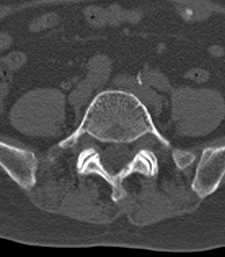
CT of the lumbar spine, 5 axial slices.
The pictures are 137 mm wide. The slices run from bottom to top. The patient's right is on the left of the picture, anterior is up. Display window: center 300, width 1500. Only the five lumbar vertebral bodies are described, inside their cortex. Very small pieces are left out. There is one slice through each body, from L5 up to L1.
Image 1, axial: L5, about 110 HU.
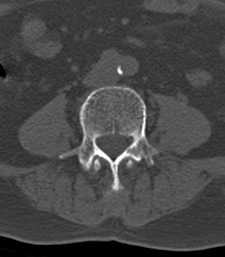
Image 2, axial: L4, about 100 HU.
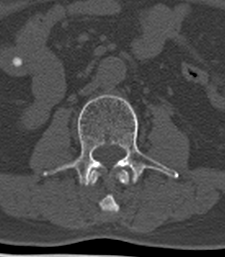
Image 3, axial: L3, about 80 HU.
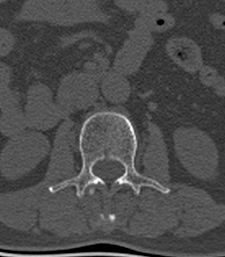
Image 4, axial: L2, about 90 HU.
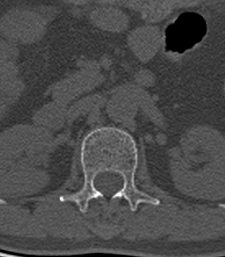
Image 5, axial: L1, about 100 HU.
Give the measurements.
Summary: The cancellous bone measures about 100 HU at L1, 100 HU at L2, 80 HU at L3, 100 HU at L4 and 100 HU at L5.